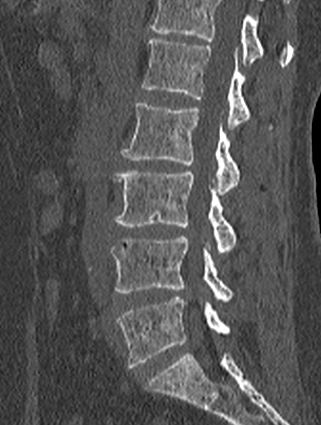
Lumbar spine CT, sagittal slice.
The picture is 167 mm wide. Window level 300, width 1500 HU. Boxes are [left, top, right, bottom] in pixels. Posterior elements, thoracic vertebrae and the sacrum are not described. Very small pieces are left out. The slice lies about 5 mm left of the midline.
The slice shows the L1, L2, L3, L4 and L5 vertebral bodies. The cancellous bone measures about 200 HU at L1, 190 HU at L2, 180 HU at L3, 150 HU at L4 and 200 HU at L5. The angle between the upper endplate of L1 and the lower endplate of L5 is about 40°.
{"body of L1": "box [144, 42, 209, 96]", "body of L2": "box [124, 103, 197, 163]", "body of L3": "box [117, 172, 190, 226]", "body of L4": "box [113, 240, 186, 291]", "body of L5": "box [119, 301, 184, 364]"}